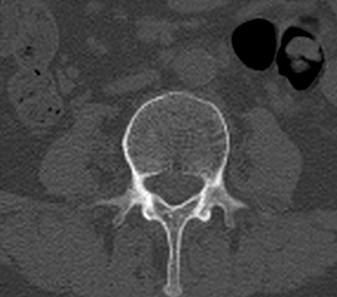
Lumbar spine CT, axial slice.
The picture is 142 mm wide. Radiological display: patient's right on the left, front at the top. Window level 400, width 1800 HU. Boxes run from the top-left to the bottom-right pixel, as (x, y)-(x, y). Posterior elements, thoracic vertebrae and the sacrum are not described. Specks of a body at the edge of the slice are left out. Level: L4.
Findings: The L4 vertebral body is shown. The cancellous bone of L4 covers about 11.4 cm² here.
The L4 vertebral body is at box (127, 94)-(227, 176).